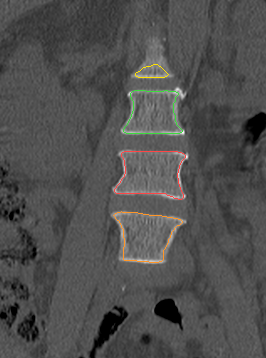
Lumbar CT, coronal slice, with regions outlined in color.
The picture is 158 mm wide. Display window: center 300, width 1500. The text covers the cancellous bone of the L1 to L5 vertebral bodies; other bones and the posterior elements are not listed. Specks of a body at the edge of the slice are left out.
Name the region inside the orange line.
The L4 body. Trabecular attenuation at L4 is about 180 HU.
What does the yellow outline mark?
The cancellous bone of the L1 body.
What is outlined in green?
The cancellous bone of the L2 body. The cancellous bone of L2 measures about 170 HU.
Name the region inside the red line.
The L3 body. Trabecular attenuation at L3 is about 170 HU.